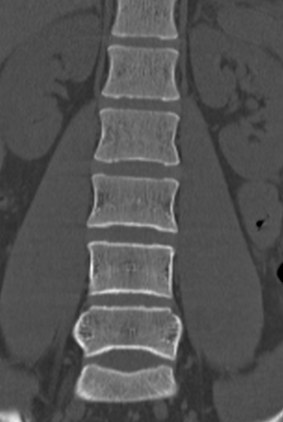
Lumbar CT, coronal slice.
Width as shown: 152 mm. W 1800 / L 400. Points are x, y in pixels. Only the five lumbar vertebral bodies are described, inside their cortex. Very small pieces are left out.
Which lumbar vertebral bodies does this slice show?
L1, L2, L3, L4 and L5.
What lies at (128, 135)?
The L2 vertebral body.
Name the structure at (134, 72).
The L1 vertebral body.
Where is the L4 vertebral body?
(108, 263).
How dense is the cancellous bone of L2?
Mean attenuation inside L2: about 230 HU.